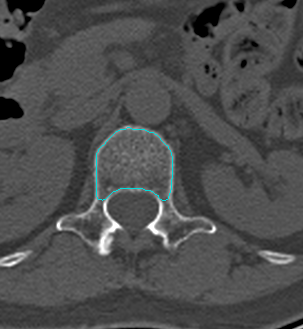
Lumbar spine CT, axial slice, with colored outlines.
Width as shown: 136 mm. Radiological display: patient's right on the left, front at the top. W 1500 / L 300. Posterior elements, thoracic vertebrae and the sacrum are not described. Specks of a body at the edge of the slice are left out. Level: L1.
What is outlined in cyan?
The L1 body.